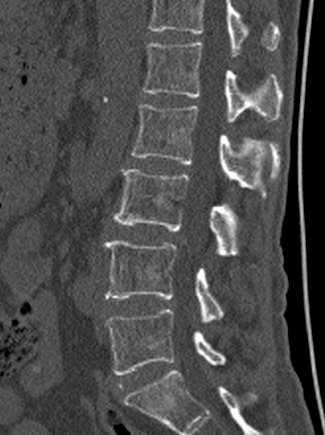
Lumbar spine CT, sagittal slice.
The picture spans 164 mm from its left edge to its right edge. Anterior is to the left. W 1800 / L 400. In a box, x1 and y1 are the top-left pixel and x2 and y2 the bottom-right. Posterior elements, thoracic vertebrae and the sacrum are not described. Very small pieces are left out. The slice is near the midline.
The slice cuts through L1, L2, L3, L4 and L5. Trabecular attenuation: 130 HU at L1, 150 HU at L2, 110 HU at L3, 130 HU at L4 and 130 HU at L5. The angle between the upper endplate of L1 and the lower endplate of L5 is about 20°.
{"L1 vertebral body": "box x1=146 y1=45 x2=199 y2=95", "L2 vertebral body": "box x1=136 y1=107 x2=195 y2=162", "L3 vertebral body": "box x1=118 y1=171 x2=185 y2=227", "L4 vertebral body": "box x1=111 y1=242 x2=174 y2=296", "L5 vertebral body": "box x1=108 y1=312 x2=172 y2=373"}